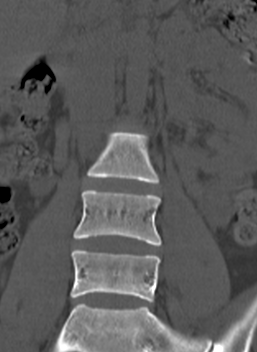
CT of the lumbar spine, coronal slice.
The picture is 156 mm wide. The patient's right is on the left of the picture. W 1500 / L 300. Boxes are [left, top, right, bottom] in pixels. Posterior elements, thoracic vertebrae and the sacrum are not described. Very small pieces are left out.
The slice shows the L3, L4 and L5 vertebral bodies. Trabecular attenuation: 300 HU at L3, 240 HU at L4 and 290 HU at L5.
The body of L3 is at box [91, 134, 155, 182].
Body of L4: box [75, 191, 159, 245].
Position of the body of L5: box [72, 251, 158, 300].